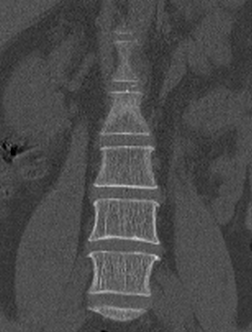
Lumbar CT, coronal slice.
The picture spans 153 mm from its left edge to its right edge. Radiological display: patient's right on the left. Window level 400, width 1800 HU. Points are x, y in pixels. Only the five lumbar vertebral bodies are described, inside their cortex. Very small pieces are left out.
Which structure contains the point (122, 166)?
The L3 vertebral body.
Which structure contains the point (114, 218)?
The L4 vertebral body.
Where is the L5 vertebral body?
(126, 273).
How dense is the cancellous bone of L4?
The cancellous bone of L4 measures about 160 HU.